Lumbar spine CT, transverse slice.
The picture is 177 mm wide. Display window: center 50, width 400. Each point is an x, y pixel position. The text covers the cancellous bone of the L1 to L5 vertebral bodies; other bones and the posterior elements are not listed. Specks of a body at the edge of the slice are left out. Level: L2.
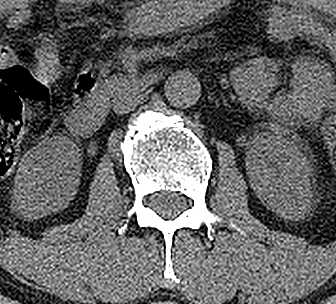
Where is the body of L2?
(164, 155).
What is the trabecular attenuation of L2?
Trabecular attenuation at L2 is about 180 HU.